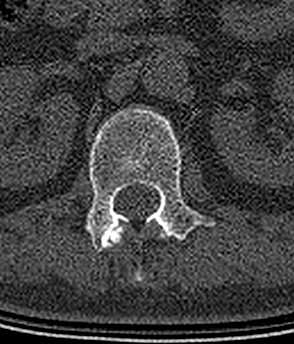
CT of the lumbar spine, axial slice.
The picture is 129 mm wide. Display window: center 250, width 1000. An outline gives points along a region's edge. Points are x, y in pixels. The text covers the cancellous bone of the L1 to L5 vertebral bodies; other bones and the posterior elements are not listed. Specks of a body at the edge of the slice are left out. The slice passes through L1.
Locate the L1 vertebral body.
Outline 122,113 151,113 168,125 177,148 174,195 149,181 129,181 108,202 97,199 92,177 95,145 106,125.
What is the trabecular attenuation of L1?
The cancellous bone of L1 measures about 140 HU.